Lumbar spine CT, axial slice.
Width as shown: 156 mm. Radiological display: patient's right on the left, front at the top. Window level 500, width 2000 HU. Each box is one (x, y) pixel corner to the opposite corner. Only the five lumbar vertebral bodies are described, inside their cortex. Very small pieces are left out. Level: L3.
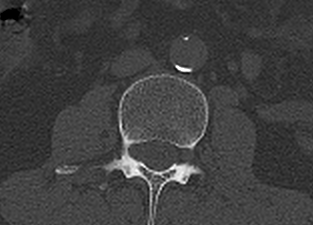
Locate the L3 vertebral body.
Box (122, 76) to (206, 146).
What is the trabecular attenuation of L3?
The cancellous bone of L3 measures about 110 HU.